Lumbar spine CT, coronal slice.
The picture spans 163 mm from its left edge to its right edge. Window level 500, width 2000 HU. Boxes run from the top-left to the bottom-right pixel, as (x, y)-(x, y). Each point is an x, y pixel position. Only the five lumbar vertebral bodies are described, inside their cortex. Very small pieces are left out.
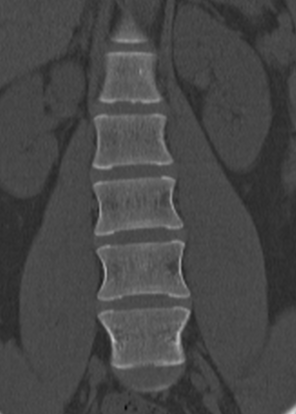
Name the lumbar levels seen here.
L1, L2, L3, L4 and L5.
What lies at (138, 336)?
The L5 vertebral body.
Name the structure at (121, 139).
The L2 vertebral body.
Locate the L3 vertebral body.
Box (96, 181)-(182, 234).
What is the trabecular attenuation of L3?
Trabecular attenuation at L3 is about 180 HU.